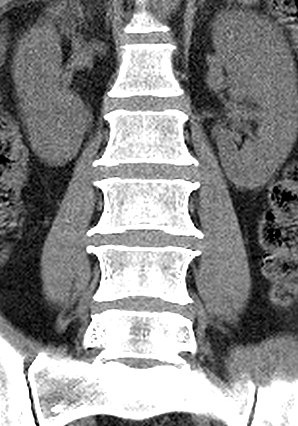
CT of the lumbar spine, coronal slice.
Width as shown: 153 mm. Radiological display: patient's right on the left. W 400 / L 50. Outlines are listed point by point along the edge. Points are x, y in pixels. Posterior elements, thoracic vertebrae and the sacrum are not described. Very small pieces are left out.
The L1 body is at outline (151, 46) (169, 47) (165, 62) (178, 92) (112, 94) (127, 64) (126, 49).
Position of the L2 body: outline (117, 113) (182, 114) (180, 138) (191, 162) (104, 163) (113, 135) (110, 115).
L3 body: outline (111, 179) (189, 184) (185, 210) (193, 232) (146, 226) (99, 231) (107, 205) (101, 184).
Position of the L4 body: outline (99, 247) (192, 252) (183, 273) (186, 302) (159, 294) (124, 294) (98, 299) (103, 283).
Position of the L5 body: outline (108, 312) (176, 316) (188, 323) (190, 345) (172, 344) (171, 359) (105, 355) (112, 341) (95, 340) (93, 324).
The slice shows the L1, L2, L3, L4 and L5 vertebral bodies. The cancellous bone measures about 200 HU at L1, 200 HU at L2, 230 HU at L3, 220 HU at L4 and 240 HU at L5.